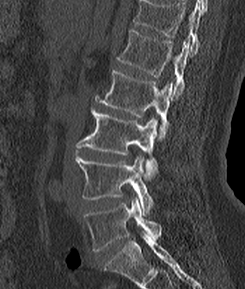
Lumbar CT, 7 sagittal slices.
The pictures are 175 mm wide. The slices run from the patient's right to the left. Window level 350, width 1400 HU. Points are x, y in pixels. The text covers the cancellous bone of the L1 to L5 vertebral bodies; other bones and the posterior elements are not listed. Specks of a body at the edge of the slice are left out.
Image 1, 12 mm right of the midline: L1 vertebral body at (147, 54); L2 vertebral body at (131, 95); L3 vertebral body at (113, 134); L4 vertebral body at (103, 179); L5 vertebral body at (106, 226).
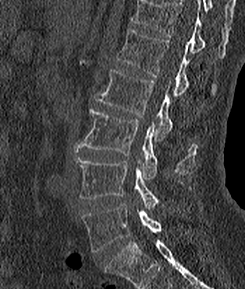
Image 2, 8 mm right of the midline: L1 vertebral body at (144, 52); L2 vertebral body at (128, 94); L3 vertebral body at (116, 134); L4 vertebral body at (100, 179); L5 vertebral body at (104, 226).
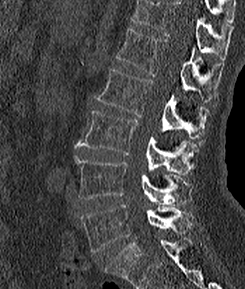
Image 3, 4 mm right of the midline: L1 vertebral body at (143, 52); L2 vertebral body at (124, 92); L3 vertebral body at (108, 132); L4 vertebral body at (98, 179); L5 vertebral body at (103, 226).
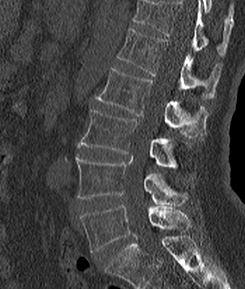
Image 4, near the midline: L1 vertebral body at (144, 52); L2 vertebral body at (127, 92); L3 vertebral body at (106, 131); L4 vertebral body at (96, 179); L5 vertebral body at (101, 227).
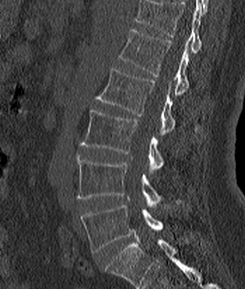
Image 5, 4 mm left of the midline: L1 vertebral body at (147, 53); L2 vertebral body at (128, 92); L3 vertebral body at (106, 131); L4 vertebral body at (96, 179); L5 vertebral body at (102, 227).
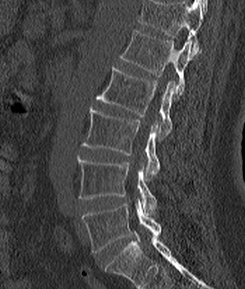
Image 6, 8 mm left of the midline: L1 vertebral body at (150, 54); L2 vertebral body at (129, 92); L3 vertebral body at (108, 132); L4 vertebral body at (99, 179); L5 vertebral body at (104, 227).
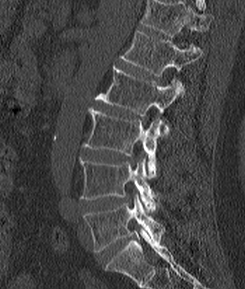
Image 7, 12 mm left of the midline: L1 vertebral body at (151, 54); L2 vertebral body at (136, 94); L3 vertebral body at (118, 134); L4 vertebral body at (101, 179); L5 vertebral body at (108, 225).
Summary: Trabecular attenuation: 80 HU at L1, 80 HU at L2, 70 HU at L3, 60 HU at L4 and 90 HU at L5. Lordosis from the top of L1 to the bottom of L5 measures about 45°. Inside its endplates, L4 is about 27 mm high at the front, 21 mm centrally and 22 mm at the back. Inside its endplates, L2 is about 24 mm high at the front, 23 mm centrally and 26 mm at the back.